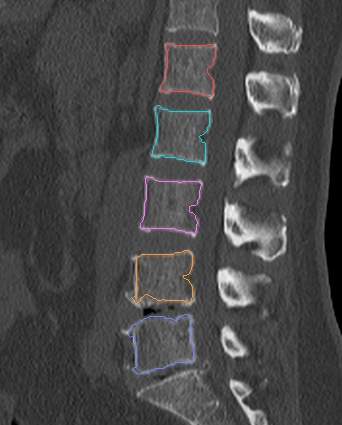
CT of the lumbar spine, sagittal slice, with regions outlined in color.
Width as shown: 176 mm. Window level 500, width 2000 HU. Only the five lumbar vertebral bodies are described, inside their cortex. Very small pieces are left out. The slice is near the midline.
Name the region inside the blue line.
The cancellous bone of the L5 body. The cancellous bone of L5 measures about 180 HU.
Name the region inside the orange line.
The cancellous bone of the L4 body. Mean attenuation inside L4: about 190 HU.
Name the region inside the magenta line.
The L3 body. Mean attenuation inside L3: about 200 HU.
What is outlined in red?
The L1 body. Mean attenuation inside L1: about 230 HU.
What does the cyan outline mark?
The L2 body.